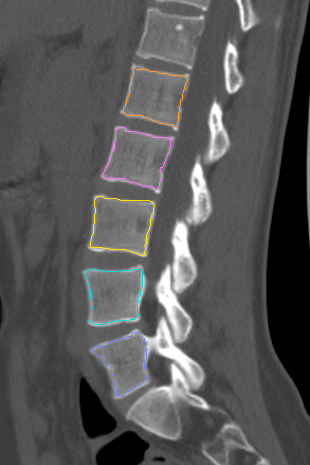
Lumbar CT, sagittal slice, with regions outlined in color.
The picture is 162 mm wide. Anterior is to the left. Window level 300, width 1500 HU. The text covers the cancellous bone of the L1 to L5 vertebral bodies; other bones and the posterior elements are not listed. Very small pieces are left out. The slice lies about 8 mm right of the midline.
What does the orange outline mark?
The cancellous bone of the L1 body. Trabecular attenuation at L1 is about 210 HU.
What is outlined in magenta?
The L2 body. Trabecular attenuation at L2 is about 220 HU.
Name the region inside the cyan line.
The cancellous bone of the L4 body.
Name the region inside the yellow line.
The cancellous bone of the L3 body. Mean attenuation inside L3: about 220 HU.
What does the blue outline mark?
The L5 body. Trabecular attenuation at L5 is about 210 HU.